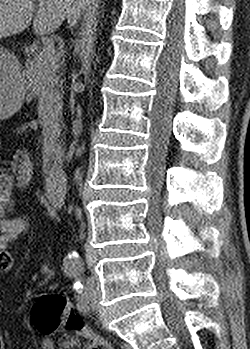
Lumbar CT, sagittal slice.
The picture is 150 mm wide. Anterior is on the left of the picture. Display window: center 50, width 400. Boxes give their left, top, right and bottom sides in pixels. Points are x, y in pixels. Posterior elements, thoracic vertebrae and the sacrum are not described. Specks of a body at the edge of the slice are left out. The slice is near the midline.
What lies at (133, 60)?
The L1 vertebral body.
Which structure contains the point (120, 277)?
The L5 vertebral body.
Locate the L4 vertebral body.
Box left=89, top=201, right=146, bottom=246.
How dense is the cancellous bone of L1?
The cancellous bone of L1 measures about 140 HU.